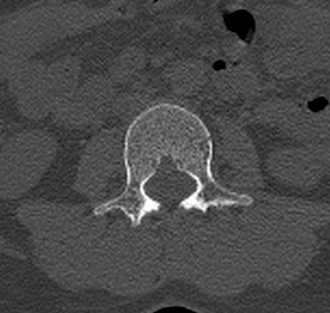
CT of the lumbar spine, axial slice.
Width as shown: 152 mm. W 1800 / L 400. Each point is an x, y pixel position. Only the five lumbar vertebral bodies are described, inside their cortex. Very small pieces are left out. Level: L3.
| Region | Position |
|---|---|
| L3 body | (165, 130) |
The L3 vertebral body is shown. Here it is about 38 mm across and 35 mm from front to back.